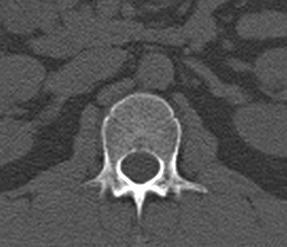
Lumbar spine CT, axial slice.
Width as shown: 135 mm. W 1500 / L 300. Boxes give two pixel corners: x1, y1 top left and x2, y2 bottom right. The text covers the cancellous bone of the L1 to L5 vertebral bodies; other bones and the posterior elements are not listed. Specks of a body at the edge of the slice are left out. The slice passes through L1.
The L1 vertebral body is shown. The cancellous bone of L1 covers about 8.0 cm² here. Trabecular attenuation at L1 is about 200 HU.
L1 body: box x1=105 y1=95 x2=178 y2=161.